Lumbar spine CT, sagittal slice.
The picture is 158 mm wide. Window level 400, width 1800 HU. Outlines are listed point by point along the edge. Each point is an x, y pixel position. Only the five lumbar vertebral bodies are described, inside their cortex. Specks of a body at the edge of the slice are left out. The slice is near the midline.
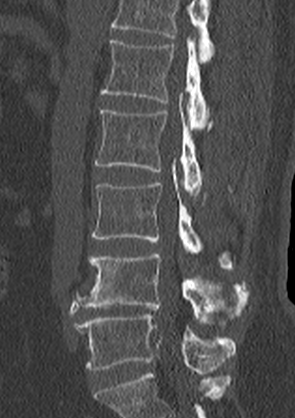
Findings: The slice cuts through L1, L2, L3, L4 and L5. The cancellous bone measures about 100 HU at L1, 120 HU at L2, 120 HU at L3, 120 HU at L4 and 100 HU at L5. Heights of L5 within the cortex: about 26 mm anterior, 23 mm central, 24 mm posterior.
Position of the L1 vertebral body: outline 113,41 134,48 172,47 164,74 164,101 135,93 108,93 115,66.
Position of the L2 vertebral body: outline 104,112 116,116 164,114 156,140 158,169 125,163 99,166 106,137.
L3 vertebral body: outline 101,185 112,189 159,186 157,202 152,209 156,237 97,237 95,233 101,218 98,188.
L4 vertebral body: outline 152,257 159,259 153,282 156,307 150,303 123,301 82,304 92,297 99,286 99,257 134,260.
The L5 vertebral body is at outline 130,318 148,319 146,346 150,358 147,361 134,359 113,363 91,370 91,335 82,328 97,320.